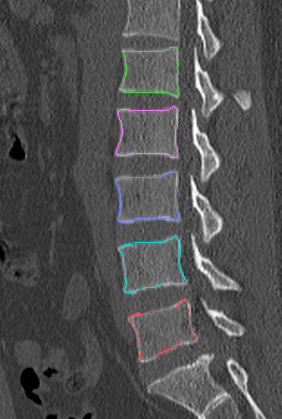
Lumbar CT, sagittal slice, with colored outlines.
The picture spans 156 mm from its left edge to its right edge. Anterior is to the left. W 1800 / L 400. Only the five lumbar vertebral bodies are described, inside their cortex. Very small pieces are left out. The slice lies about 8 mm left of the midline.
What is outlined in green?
The cancellous bone of the body of L1. The cancellous bone of L1 measures about 200 HU.
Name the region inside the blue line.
The body of L3. The cancellous bone of L3 measures about 190 HU.
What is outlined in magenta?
The cancellous bone of the body of L2.
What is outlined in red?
The body of L5. Mean attenuation inside L5: about 190 HU.
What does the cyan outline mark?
The cancellous bone of the body of L4.